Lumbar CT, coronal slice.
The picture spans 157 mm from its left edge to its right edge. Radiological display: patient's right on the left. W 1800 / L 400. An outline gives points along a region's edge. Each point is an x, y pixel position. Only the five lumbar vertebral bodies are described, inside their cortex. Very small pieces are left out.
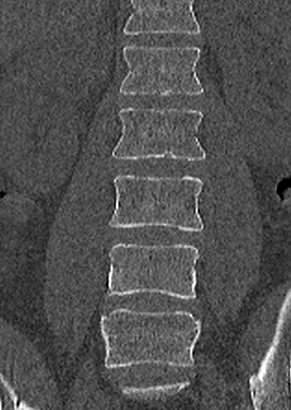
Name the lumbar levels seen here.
L1, L2, L3, L4 and L5.
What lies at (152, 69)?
The body of L1.
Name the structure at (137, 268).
The body of L4.
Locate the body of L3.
Outline 119,177 199,181 196,215 200,228 169,224 114,226 112,224 120,200 116,183.
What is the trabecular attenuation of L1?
The cancellous bone of L1 measures about 160 HU.